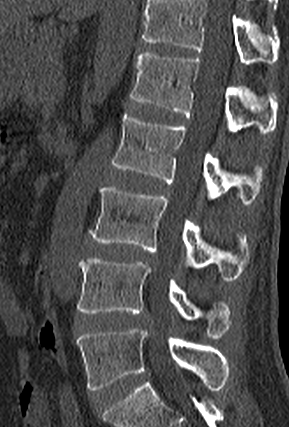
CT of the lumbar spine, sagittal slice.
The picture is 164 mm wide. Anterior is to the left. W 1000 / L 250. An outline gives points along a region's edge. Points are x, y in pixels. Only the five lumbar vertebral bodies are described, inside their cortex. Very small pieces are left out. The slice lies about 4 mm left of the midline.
- Lumbar vertebral bodies on this slice: L1, L2, L3, L4 and L5.
- The cancellous bone measures about 140 HU at L1, 140 HU at L2, 100 HU at L3, 120 HU at L4 and 110 HU at L5.
- Inside its endplates, L3 is about 30 mm high at the front, 25 mm centrally and 29 mm at the back.
L1 body: outline (142, 56) (197, 60) (195, 77) (187, 86) (192, 94) (188, 111) (132, 97) (139, 82).
Position of the L2 body: outline (126, 117) (141, 123) (184, 129) (173, 154) (171, 180) (113, 163) (122, 144).
The L3 body is at outline (104, 187) (135, 197) (166, 199) (155, 222) (154, 249) (94, 237) (103, 212).
Position of the L4 body: outline (86, 260) (115, 265) (145, 265) (148, 271) (139, 292) (141, 308) (80, 310) (86, 281) (83, 264).
The L5 body is at outline (133, 330) (143, 333) (141, 370) (124, 373) (103, 387) (92, 389) (89, 386) (89, 371) (80, 339) (99, 334) (123, 334).